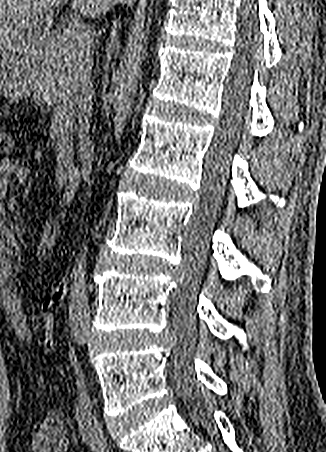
CT of the lumbar spine, sagittal slice.
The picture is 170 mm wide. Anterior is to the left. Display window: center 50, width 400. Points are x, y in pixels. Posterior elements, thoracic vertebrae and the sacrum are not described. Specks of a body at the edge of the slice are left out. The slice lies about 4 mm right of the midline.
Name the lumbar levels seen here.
L1, L2, L3, L4 and L5.
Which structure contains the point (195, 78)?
The L1 body.
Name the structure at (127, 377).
The L5 body.
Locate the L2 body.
(172, 149).
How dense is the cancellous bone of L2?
Trabecular attenuation at L2 is about 130 HU.